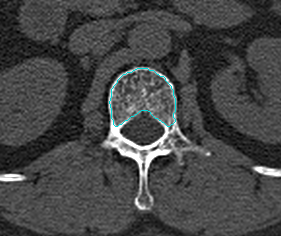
Lumbar spine CT, axial slice, with regions outlined in color.
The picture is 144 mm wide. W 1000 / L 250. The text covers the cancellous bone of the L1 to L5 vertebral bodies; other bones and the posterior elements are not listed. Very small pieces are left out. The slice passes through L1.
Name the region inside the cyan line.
The L1 body.